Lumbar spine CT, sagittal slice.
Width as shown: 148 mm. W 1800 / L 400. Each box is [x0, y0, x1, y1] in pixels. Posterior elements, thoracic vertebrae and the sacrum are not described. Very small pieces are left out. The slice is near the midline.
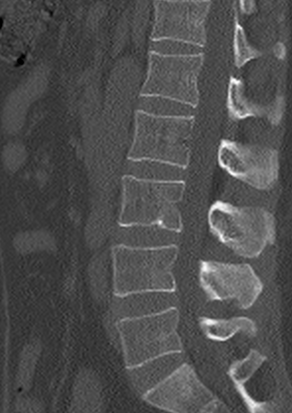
Position of the body of L1: box [141, 53, 201, 104].
The body of L2 is at box [130, 112, 192, 165].
Body of L3: box [122, 177, 183, 230].
Position of the body of L4: box [114, 246, 175, 295].
Body of L5: box [118, 309, 179, 367].
- Lumbar vertebral bodies on this slice: L1, L2, L3, L4 and L5.
- Lordosis from the top of L1 to the bottom of L5 measures about 20°.